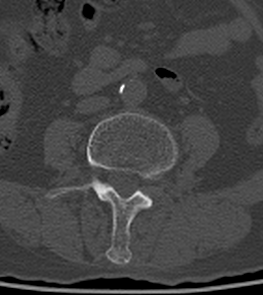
Lumbar spine CT, axial slice.
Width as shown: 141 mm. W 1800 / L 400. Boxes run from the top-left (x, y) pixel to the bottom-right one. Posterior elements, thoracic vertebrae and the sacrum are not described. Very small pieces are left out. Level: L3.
The slice cuts through the L3 vertebral body. Here it is about 46 mm across and 32 mm from front to back. Mean attenuation inside L3: about 40 HU.
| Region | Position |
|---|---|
| body of L3 | box (89, 115) to (175, 175) |